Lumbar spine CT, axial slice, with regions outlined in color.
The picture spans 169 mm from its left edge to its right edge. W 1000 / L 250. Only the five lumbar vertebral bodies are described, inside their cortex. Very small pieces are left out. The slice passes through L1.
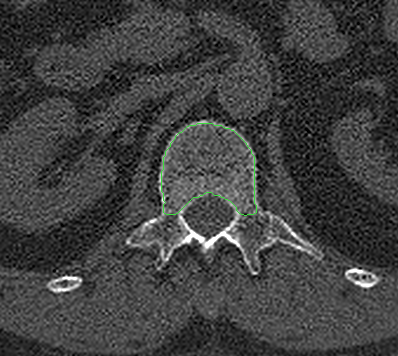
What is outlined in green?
The L1 vertebral body.